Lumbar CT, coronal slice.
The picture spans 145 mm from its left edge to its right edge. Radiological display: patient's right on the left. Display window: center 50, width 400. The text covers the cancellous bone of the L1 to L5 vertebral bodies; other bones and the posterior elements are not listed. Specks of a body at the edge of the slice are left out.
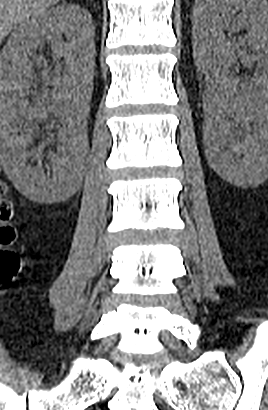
The slice shows the L1, L2, L3, L4 and L5 vertebral bodies.